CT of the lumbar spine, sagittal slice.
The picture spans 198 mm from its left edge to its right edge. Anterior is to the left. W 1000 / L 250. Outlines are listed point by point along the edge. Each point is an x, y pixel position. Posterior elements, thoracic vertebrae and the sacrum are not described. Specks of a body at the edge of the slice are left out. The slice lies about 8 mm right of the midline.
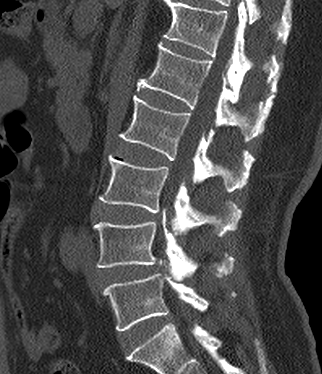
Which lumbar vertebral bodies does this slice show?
L1, L2, L3, L4 and L5.
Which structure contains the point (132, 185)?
The L3 vertebral body.
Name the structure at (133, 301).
The L5 vertebral body.
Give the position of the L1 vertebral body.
Outline (161, 49) (188, 60) (210, 62) (197, 86) (193, 105) (182, 97) (145, 84) (158, 68).
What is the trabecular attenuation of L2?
Trabecular attenuation at L2 is about 140 HU.